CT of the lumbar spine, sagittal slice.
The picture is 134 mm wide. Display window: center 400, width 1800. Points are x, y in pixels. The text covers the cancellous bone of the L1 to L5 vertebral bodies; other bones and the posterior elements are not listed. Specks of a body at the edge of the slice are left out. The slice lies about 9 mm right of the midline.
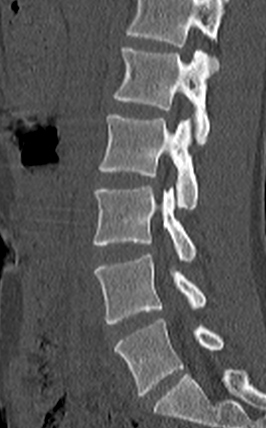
The slice cuts through L1, L2, L3, L4 and L5. The cancellous bone measures about 280 HU at L1, 310 HU at L2, 320 HU at L3, 300 HU at L4 and 310 HU at L5.
The L1 vertebral body is at (151, 75).
The L2 vertebral body is at (135, 144).
Position of the L3 vertebral body: (124, 214).
Position of the L4 vertebral body: (128, 287).
The L5 vertebral body is at (148, 352).